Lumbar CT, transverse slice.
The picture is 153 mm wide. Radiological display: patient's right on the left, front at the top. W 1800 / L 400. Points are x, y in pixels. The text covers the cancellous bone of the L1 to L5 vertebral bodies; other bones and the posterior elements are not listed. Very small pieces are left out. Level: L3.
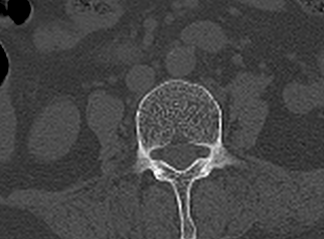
- The L3 vertebral body is shown.
- Here it is about 38 mm across and 31 mm from front to back.
- The cancellous bone of L3 measures about 90 HU.
The L3 vertebral body is at (176, 106).